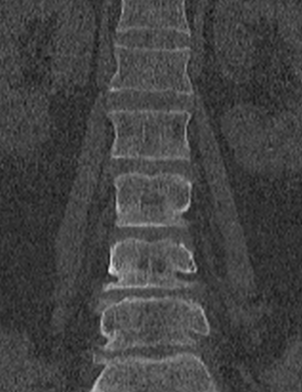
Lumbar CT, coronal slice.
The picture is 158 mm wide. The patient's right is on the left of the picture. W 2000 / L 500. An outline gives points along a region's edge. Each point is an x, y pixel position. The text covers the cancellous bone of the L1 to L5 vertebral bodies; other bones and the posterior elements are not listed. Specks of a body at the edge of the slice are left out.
Findings: The slice shows the L1, L2, L3, L4 and L5 vertebral bodies. Trabecular attenuation: 100 HU at L1, 120 HU at L2, 100 HU at L3 and 130 HU at L5.
The body of L1 is at outline (117, 47) (186, 47) (190, 93) (111, 89) (120, 67).
Body of L2: outline (174, 110) (187, 115) (185, 157) (114, 156) (118, 131) (112, 112).
The body of L3 is at outline (129, 175) (141, 175) (148, 178) (170, 175) (182, 178) (187, 182) (189, 201) (186, 207) (176, 212) (176, 218) (182, 224) (177, 222) (167, 224) (155, 219) (167, 206) (167, 202) (164, 194) (154, 187) (142, 193) (138, 199) (138, 211) (145, 218) (145, 222) (140, 224) (121, 222) (123, 216) (118, 207) (118, 178).
Body of L4, in 3 parts: outline (131, 240) (146, 245) (143, 253) (140, 254) (132, 264) (132, 268) (135, 273) (148, 278) (144, 285) (126, 285) (124, 287) (117, 285) (122, 282) (125, 274) (122, 271) (115, 271) (113, 265) (114, 251) (118, 245); outline (151, 277) (158, 277) (160, 279) (172, 279) (176, 282) (176, 285) (174, 287) (164, 287) (155, 283); outline (168, 243) (173, 246) (181, 246) (190, 253) (192, 268) (185, 270) (173, 264) (166, 255) (161, 252) (161, 248) (159, 246).
Body of L5: outline (171, 298) (197, 305) (204, 316) (203, 331) (186, 330) (189, 345) (107, 348) (111, 338) (104, 332) (102, 303).